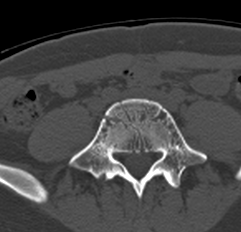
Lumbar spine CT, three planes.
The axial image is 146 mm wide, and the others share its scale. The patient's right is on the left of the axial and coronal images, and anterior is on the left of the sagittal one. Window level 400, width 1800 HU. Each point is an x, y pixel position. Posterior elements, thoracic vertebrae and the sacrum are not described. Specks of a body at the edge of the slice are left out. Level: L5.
Image 1, axial: L5 body at (134, 125).
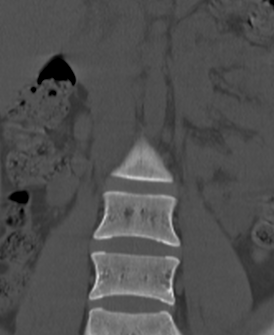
Image 2, coronal: L3 body at (139, 167); L4 body at (127, 214); L5 body at (149, 275).
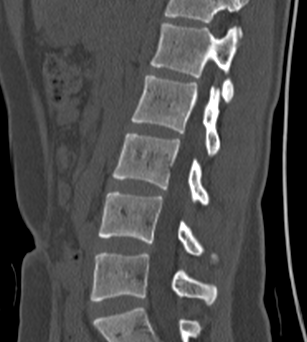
Image 3, sagittal: L1 body at (182, 48); L2 body at (165, 102); L3 body at (144, 158); L4 body at (124, 215); L5 body at (115, 274).
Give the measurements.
Trabecular attenuation: 260 HU at L1, 260 HU at L2, 270 HU at L3, 260 HU at L4 and 260 HU at L5. The angle between the upper endplate of L1 and the lower endplate of L5 is about 10°. Inside its endplates, L3 is about 27 mm high at the front, 26 mm centrally and 30 mm at the back. Heights of L5 within the cortex: about 27 mm anterior, 23 mm central, 25 mm posterior.